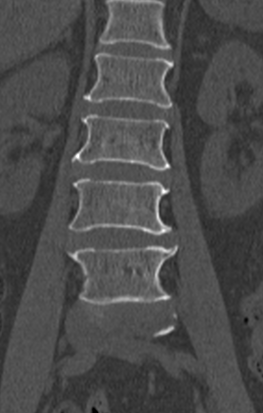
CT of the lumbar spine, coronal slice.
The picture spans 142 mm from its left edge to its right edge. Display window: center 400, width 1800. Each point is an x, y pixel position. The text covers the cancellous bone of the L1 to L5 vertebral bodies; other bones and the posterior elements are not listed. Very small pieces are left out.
Position of the L1 body: (140, 79).
Position of the L2 body: (109, 139).
Position of the L3 body: (114, 204).
L4 body: (111, 274).
Findings: The slice cuts through L1, L2, L3 and L4.